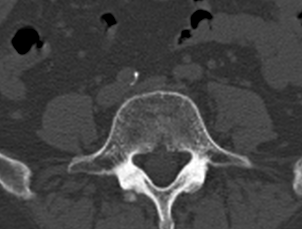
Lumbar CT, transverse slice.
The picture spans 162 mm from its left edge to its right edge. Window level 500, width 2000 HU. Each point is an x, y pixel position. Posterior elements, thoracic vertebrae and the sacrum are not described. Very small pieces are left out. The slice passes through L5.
Findings: The L5 vertebral body is shown. Here it is about 52 mm across and 32 mm from front to back.
Body of L5: (160, 119).